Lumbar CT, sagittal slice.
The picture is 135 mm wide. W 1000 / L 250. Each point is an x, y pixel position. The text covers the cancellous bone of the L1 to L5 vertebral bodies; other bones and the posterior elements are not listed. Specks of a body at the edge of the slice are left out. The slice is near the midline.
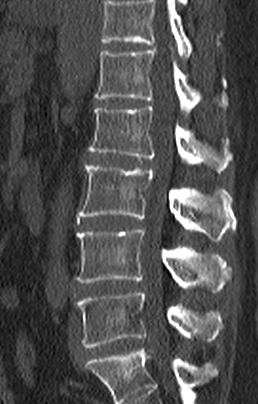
Findings: The slice cuts through L1, L2, L3, L4 and L5. Trabecular attenuation: 140 HU at L1, 140 HU at L2, 100 HU at L3, 140 HU at L4 and 120 HU at L5. Lordosis from the top of L1 to the bottom of L5 measures about 10°.
The L1 vertebral body is at (125, 74).
Position of the L2 vertebral body: (117, 131).
The L3 vertebral body is at (111, 191).
L4 vertebral body: (106, 256).
L5 vertebral body: (106, 318).